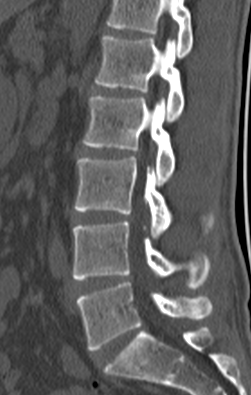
CT of the lumbar spine, sagittal slice.
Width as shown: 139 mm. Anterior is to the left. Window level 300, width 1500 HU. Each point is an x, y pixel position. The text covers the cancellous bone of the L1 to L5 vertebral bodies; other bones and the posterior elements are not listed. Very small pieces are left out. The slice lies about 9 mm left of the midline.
Findings: The slice cuts through L1, L2, L3, L4 and L5. Trabecular attenuation: 170 HU at L1, 200 HU at L2, 190 HU at L3, 200 HU at L4 and 200 HU at L5.
Position of the L1 vertebral body: (127, 63).
L2 vertebral body: (115, 122).
L3 vertebral body: (104, 185).
The L4 vertebral body is at (98, 253).
Position of the L5 vertebral body: (106, 314).